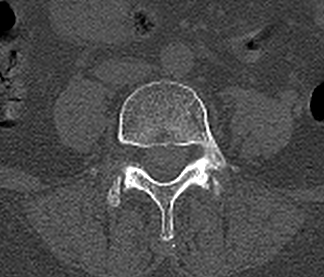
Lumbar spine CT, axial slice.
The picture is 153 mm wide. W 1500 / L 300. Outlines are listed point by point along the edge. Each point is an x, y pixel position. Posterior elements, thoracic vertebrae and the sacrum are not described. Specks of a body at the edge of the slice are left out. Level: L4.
The L4 vertebral body is shown. The cancellous bone of L4 covers about 9.6 cm² here.
Position of the L4 body: outline 160,82 194,93 205,110 208,141 141,145 122,138 126,102 142,88.